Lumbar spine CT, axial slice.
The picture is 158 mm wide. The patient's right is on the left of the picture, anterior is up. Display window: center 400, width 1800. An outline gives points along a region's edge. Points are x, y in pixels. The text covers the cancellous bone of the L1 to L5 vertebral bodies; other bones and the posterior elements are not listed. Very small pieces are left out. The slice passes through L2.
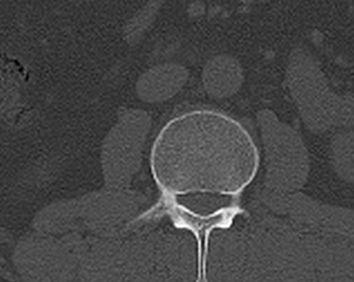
The slice cuts through the L2 vertebral body. It measures about 46 mm across and 36 mm from front to back on this slice. Mean attenuation inside L2: about 160 HU.
L2 vertebral body: outline 193,112 221,114 251,140 257,165 239,191 193,189 170,195 155,178 155,142 169,124.